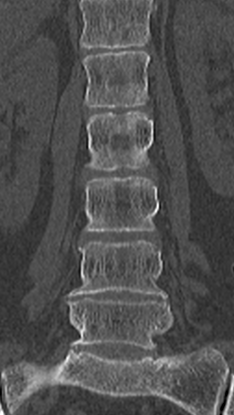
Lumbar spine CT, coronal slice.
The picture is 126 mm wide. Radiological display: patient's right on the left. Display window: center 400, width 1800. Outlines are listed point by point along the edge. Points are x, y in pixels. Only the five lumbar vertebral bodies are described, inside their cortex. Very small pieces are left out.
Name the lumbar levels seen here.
L1, L2, L3, L4 and L5.
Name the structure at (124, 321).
The body of L5.
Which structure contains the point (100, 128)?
The body of L2.
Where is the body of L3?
Outline 134,180 154,188 156,207 149,215 151,227 89,228 90,184, with a gap at outline 117,196 127,197 130,199 134,204 133,209 130,212 115,212 113,210 112,202.
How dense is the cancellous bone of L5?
Mean attenuation inside L5: about 120 HU.